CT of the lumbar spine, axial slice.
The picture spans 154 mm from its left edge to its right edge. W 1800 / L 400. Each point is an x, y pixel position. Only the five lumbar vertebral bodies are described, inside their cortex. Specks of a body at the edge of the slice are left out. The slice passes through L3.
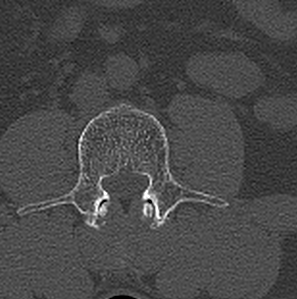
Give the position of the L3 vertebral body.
(124, 135).
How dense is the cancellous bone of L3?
The cancellous bone of L3 measures about 80 HU.